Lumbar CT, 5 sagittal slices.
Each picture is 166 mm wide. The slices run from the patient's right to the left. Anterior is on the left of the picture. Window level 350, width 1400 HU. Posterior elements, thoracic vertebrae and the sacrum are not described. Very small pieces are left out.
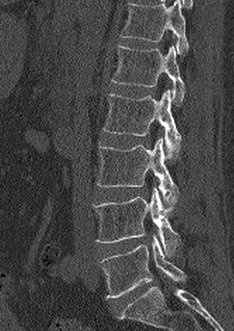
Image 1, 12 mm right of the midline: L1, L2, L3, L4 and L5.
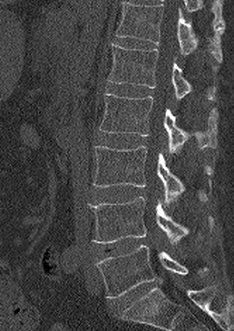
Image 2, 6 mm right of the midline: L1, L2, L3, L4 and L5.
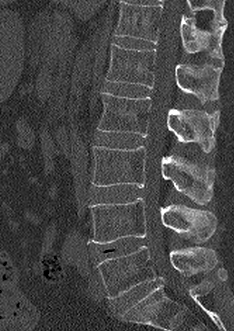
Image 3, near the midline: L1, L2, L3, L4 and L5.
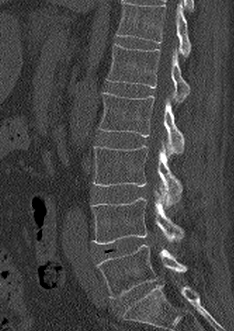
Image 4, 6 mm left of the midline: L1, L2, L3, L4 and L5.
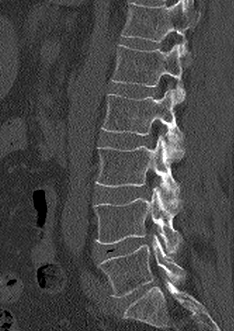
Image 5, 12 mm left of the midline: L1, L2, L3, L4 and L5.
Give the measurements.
The cancellous bone measures about 80 HU at L1, 80 HU at L2, 80 HU at L3, 80 HU at L4 and 90 HU at L5. Lordosis from the top of L1 to the bottom of L5 measures about 30°. Inside its endplates, L5 is about 27 mm high at the front, 21 mm centrally and 24 mm at the back. Inside its endplates, L4 is about 27 mm high at the front, 22 mm centrally and 26 mm at the back.